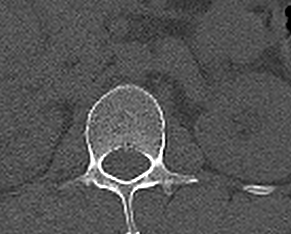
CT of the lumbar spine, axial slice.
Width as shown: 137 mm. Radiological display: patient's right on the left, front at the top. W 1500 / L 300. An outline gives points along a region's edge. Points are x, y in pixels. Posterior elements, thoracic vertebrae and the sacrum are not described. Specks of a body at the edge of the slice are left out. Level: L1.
The slice cuts through the L1 vertebral body. Cross-sectional area of the cancellous bone of L1: about 8.9 cm². The cancellous bone of L1 measures about 180 HU.
The body of L1 is at outline 130,86 149,95 161,113 161,153 154,159 135,146 123,145 95,159 88,141 90,115 101,99.